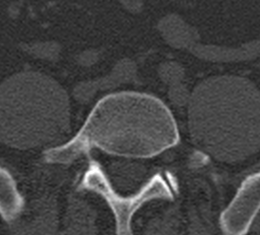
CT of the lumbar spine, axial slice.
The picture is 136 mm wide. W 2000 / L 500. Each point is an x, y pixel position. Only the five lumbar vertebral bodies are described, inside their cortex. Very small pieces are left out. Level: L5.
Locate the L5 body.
(129, 124).
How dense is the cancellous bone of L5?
The cancellous bone of L5 measures about 180 HU.